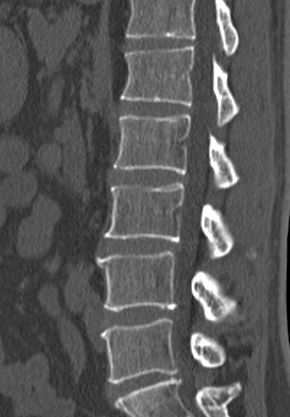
Lumbar spine CT, sagittal slice.
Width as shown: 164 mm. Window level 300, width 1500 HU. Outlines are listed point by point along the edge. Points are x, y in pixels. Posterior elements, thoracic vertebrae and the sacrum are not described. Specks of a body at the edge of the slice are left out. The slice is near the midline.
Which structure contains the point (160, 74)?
The body of L1.
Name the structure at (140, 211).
The body of L3.
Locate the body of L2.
Outline 182,114 188,118 187,133 176,144 185,155 182,171 174,167 118,167 123,118 170,119.
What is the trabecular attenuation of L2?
The cancellous bone of L2 measures about 140 HU.